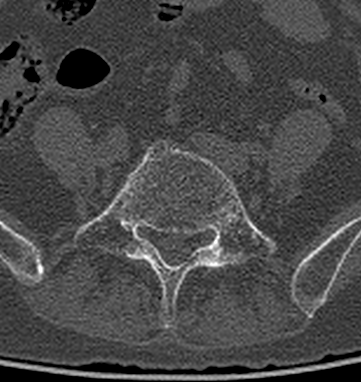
Lumbar spine CT, transverse slice.
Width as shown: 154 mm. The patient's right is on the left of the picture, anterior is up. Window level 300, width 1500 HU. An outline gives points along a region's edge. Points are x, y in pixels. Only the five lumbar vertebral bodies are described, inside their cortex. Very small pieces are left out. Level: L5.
Findings: The L5 vertebral body is shown. Cross-sectional area of the cancellous bone of L5: about 13.8 cm².
The L5 vertebral body is at outline 153,151 193,156 222,173 248,222 243,231 159,229 116,219 114,201.